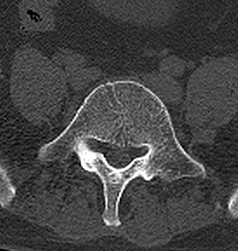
Lumbar CT, 5 transverse slices.
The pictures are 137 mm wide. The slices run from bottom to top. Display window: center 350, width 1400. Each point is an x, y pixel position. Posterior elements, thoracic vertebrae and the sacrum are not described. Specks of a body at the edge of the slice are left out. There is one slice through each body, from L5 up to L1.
Image 1, axial: L5 body at (121, 112).
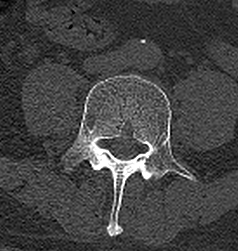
Image 2, axial: L4 body at (126, 106).
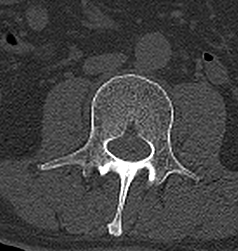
Image 3, axial: L3 body at (124, 100).
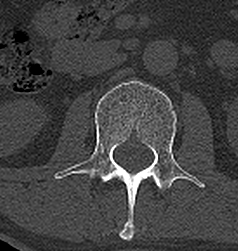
Image 4, axial: L2 body at (131, 107).
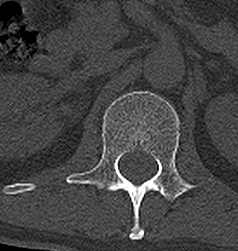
Image 5, axial: L1 body at (141, 118).
- Trabecular attenuation: 140 HU at L1, 150 HU at L2, 140 HU at L3, 140 HU at L4 and 140 HU at L5.